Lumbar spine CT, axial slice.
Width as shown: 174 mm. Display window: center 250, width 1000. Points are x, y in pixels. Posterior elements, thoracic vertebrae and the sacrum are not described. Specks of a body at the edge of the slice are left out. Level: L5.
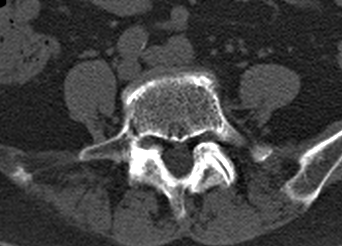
- The L5 vertebral body is shown.
- The cancellous bone of L5 covers about 10.8 cm² here.
Position of the L5 body: (176, 107).